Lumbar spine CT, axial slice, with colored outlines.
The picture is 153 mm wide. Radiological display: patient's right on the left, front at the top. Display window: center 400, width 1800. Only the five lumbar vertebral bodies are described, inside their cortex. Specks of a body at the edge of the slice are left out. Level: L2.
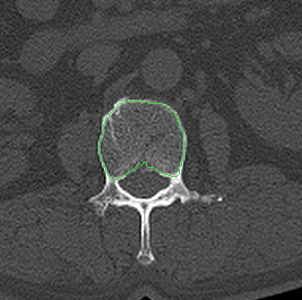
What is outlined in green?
The cancellous bone of the L2 vertebral body.